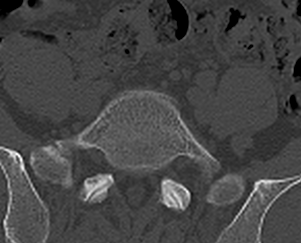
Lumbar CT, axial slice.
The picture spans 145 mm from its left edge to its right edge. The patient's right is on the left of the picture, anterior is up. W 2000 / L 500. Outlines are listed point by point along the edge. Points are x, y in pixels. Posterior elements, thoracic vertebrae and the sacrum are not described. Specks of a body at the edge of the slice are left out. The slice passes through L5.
The slice cuts through the L5 vertebral body. Cross-sectional area of the cancellous bone of L5: about 12.9 cm². The cancellous bone of L5 measures about 180 HU.
Body of L5: outline 135,94 169,103 198,150 179,153 159,168 137,168 113,163 100,147 79,142 112,103.